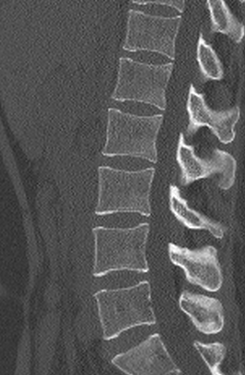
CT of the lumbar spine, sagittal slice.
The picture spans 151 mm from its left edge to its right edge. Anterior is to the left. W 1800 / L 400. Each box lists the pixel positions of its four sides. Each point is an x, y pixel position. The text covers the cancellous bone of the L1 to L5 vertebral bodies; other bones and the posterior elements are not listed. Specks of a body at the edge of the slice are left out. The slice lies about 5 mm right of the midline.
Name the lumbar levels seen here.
L1, L2, L3, L4 and L5.
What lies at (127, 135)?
The L2 body.
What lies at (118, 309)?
The L5 body.
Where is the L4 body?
Box left=94, top=225, right=147, bottom=273.
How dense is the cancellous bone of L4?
The cancellous bone of L4 measures about 160 HU.